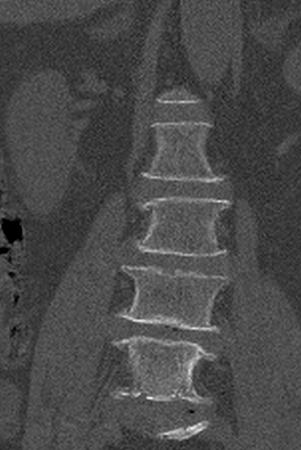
CT of the lumbar spine, coronal slice.
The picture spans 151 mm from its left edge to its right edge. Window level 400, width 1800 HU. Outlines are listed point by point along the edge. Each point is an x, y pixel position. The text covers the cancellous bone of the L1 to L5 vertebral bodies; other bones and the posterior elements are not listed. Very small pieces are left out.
The slice cuts through L1, L2, L3, L4 and L5. The cancellous bone measures about 120 HU at L2, 100 HU at L3, 120 HU at L4 and 180 HU at L5.
L1 vertebral body: outline 170,94 181,94 187,96 189,100 178,102 162,101 162,98.
L2 vertebral body: outline 185,123 203,123 206,126 201,135 201,155 213,178 186,181 150,176 161,151 161,139 156,125.
L3 vertebral body: outline 173,198 227,203 215,213 209,229 221,251 199,256 146,250 140,245 155,225 155,215 147,205.
The L4 vertebral body is at outline 125,268 151,269 173,277 219,276 228,280 213,294 207,308 206,320 214,329 193,328 174,319 161,317 150,320 127,317 126,313 135,308 139,290 136,280.
Position of the L5 vertebral body: outline 138,338 180,341 199,347 207,357 197,355 190,364 190,382 196,400 179,393 168,398 144,395 144,382 136,368 131,348 119,346.